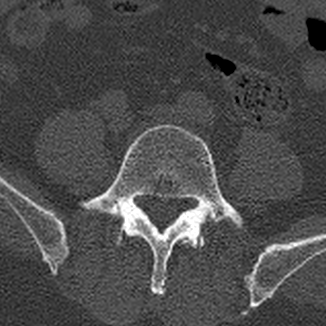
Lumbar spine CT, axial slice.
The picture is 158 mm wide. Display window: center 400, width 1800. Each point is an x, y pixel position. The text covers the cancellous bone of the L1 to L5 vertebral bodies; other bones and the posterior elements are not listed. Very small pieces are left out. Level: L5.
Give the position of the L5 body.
(166, 160).
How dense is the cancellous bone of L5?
The cancellous bone of L5 measures about 140 HU.